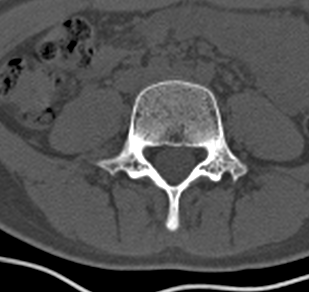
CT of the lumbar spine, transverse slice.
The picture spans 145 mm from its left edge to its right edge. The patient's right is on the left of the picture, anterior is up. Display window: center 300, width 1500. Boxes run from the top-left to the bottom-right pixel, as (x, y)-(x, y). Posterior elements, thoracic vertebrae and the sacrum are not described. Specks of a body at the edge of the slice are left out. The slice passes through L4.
- The slice cuts through the L4 vertebral body.
- The cancellous bone of L4 covers about 9.9 cm² here.
- Mean attenuation inside L4: about 230 HU.
Position of the body of L4: box (133, 82)-(219, 146).